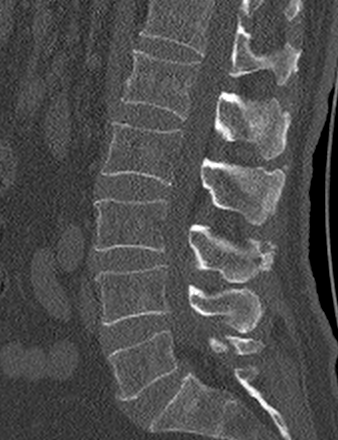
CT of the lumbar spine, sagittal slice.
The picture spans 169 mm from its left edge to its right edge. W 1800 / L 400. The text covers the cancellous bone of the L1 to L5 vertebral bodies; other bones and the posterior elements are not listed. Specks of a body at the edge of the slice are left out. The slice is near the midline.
- Lumbar vertebral bodies on this slice: L1, L2, L3, L4 and L5.
- The cancellous bone measures about 110 HU at L1, 100 HU at L2, 90 HU at L3, 100 HU at L4 and 100 HU at L5.
- The angle between the upper endplate of L1 and the lower endplate of L5 is about 45°.
- Heights of L3 within the cortex: about 25 mm anterior, 21 mm central, 25 mm posterior.